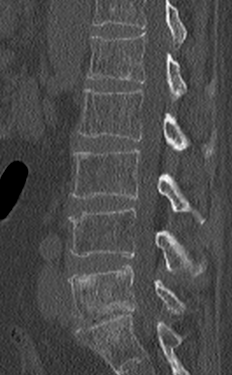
CT of the lumbar spine, sagittal slice.
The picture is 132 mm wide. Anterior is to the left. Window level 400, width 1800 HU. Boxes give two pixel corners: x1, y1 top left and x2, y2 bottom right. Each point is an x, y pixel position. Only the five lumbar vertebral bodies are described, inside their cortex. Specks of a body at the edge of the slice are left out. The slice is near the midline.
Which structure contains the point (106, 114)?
The L2 body.
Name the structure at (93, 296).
The L5 body.
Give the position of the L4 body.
Box x1=73 y1=210 x2=135 y2=255.
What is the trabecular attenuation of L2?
Mean attenuation inside L2: about 100 HU.